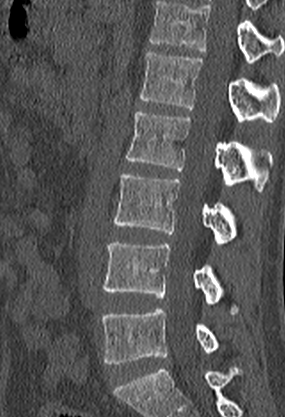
Lumbar CT, sagittal slice.
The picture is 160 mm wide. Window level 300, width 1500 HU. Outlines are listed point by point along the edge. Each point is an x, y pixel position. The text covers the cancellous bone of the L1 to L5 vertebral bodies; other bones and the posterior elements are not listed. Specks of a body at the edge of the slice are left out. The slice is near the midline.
Position of the L1 body: outline 148,55 201,61 194,79 192,106 142,97 149,68.
The L2 body is at outline 139,115 191,121 185,138 181,140 181,167 127,158 135,142.
L3 body: outline 127,177 179,183 176,200 165,204 165,208 172,210 172,231 117,222.
The L4 body is at outline 110,247 167,247 167,261 160,268 163,290 109,290.
The L5 body is at outline 157,314 163,316 165,350 137,350 137,357 114,363 106,360 105,318 151,318.
The slice cuts through L1, L2, L3, L4 and L5. The cancellous bone measures about 220 HU at L1, 210 HU at L2, 200 HU at L3, 230 HU at L4 and 190 HU at L5. The angle between the upper endplate of L1 and the lower endplate of L5 is about 20°.